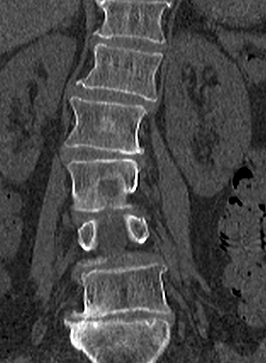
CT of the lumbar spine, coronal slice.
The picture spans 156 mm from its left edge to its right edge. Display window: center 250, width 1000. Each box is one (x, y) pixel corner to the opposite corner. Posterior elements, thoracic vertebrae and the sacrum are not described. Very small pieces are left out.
Lumbar vertebral bodies on this slice: L1, L2, L3, L4 and L5. Trabecular attenuation: 100 HU at L1, 110 HU at L2, 100 HU at L3 and 100 HU at L5.
Body of L1: box (85, 45) to (161, 98).
Position of the body of L2: box (68, 97) to (144, 152).
Position of the body of L3: box (70, 161) to (136, 210).
Body of L4, in 2 parts: box (81, 223) to (94, 247); box (130, 218) to (144, 237).
Position of the body of L5: box (83, 267) to (167, 312).